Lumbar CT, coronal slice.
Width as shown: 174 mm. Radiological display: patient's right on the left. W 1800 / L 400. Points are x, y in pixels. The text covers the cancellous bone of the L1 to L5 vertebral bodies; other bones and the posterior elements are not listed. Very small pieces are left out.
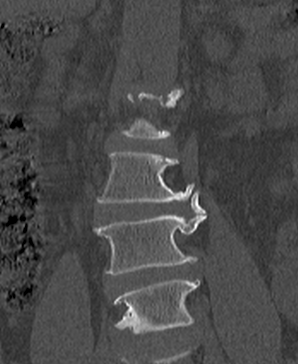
The L2 vertebral body is at (139, 132).
The L3 vertebral body is at (135, 176).
Position of the L4 vertebral body: (141, 243).
Position of the L5 vertebral body: (159, 306).
Lumbar vertebral bodies on this slice: L2, L3, L4 and L5. The cancellous bone measures about 140 HU at L3, 120 HU at L4 and 150 HU at L5.